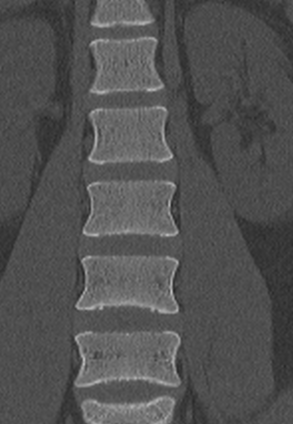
Lumbar CT, coronal slice.
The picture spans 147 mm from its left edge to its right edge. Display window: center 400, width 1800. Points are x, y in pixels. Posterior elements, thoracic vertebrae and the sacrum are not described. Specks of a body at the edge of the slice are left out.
Findings: The slice cuts through L1, L2, L3, L4 and L5. The cancellous bone measures about 230 HU at L1, 240 HU at L2, 240 HU at L3, 220 HU at L4 and 230 HU at L5.
Body of L1: (124, 64).
Position of the body of L2: (122, 134).
The body of L3 is at (118, 207).
Position of the body of L4: (120, 280).
Position of the body of L5: (104, 355).